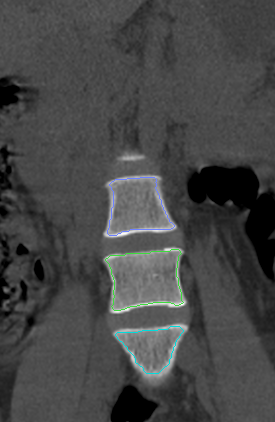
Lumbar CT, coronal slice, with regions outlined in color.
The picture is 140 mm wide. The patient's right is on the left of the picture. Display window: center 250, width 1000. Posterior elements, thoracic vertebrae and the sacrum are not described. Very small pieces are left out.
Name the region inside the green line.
The body of L4. Trabecular attenuation at L4 is about 210 HU.
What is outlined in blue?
The cancellous bone of the body of L3. The cancellous bone of L3 measures about 190 HU.
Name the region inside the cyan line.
The cancellous bone of the body of L5.